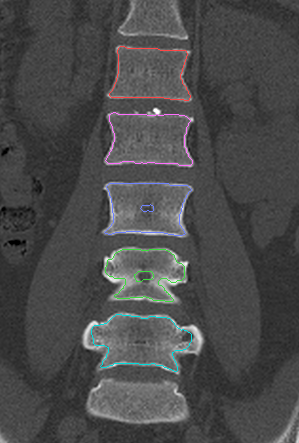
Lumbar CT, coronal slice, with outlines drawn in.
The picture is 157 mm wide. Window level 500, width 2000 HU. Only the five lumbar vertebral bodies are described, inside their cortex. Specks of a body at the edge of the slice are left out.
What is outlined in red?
The L1 body. The cancellous bone of L1 measures about 230 HU.
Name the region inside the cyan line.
The L5 body.
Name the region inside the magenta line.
The L2 body. The cancellous bone of L2 measures about 240 HU.
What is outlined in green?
The L4 body. The cancellous bone of L4 measures about 320 HU.
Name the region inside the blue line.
The L3 body.